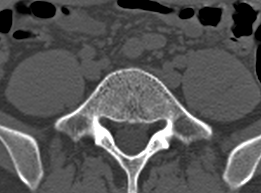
CT of the lumbar spine, three planes.
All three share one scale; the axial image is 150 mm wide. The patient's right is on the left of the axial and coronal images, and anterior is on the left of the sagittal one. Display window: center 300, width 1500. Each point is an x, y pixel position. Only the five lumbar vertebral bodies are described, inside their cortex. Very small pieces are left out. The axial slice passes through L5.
Image 1, axial: L5 vertebral body at (127, 95).
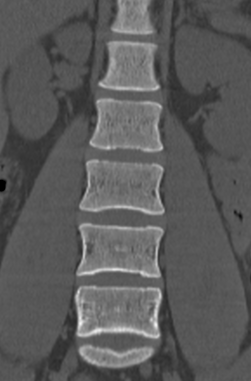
Image 2, coronal: L1 vertebral body at (131, 63); L2 vertebral body at (121, 124); L3 vertebral body at (109, 185); L4 vertebral body at (104, 248); L5 vertebral body at (134, 309).
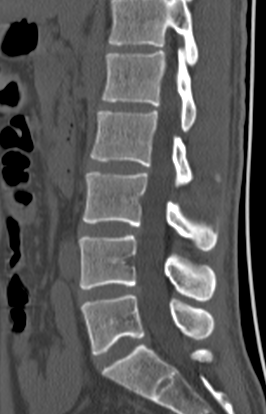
Image 3, sagittal: L1 vertebral body at (131, 78); L2 vertebral body at (122, 136); L3 vertebral body at (110, 198); L4 vertebral body at (102, 261); L5 vertebral body at (105, 319).
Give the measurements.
Trabecular attenuation: 220 HU at L1, 220 HU at L2, 220 HU at L3, 230 HU at L4 and 230 HU at L5. The angle between the upper endplate of L1 and the lower endplate of L5 is about 35°. Heights of L2 within the cortex: about 26 mm anterior, 26 mm central, 27 mm posterior. Inside its endplates, L5 is about 30 mm high at the front, 17 mm centrally and 20 mm at the back.